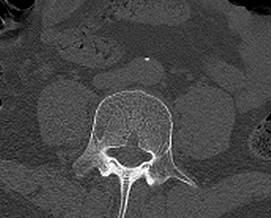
CT of the lumbar spine, three planes.
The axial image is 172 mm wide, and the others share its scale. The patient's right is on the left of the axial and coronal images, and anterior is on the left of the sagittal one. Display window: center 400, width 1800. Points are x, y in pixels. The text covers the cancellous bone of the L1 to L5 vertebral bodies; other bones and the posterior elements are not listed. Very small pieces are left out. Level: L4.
Image 1, axial: body of L4 at (128, 114).
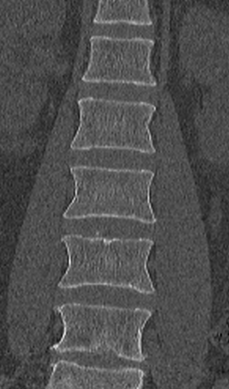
Image 2, coronal: body of L1 at (112, 60); body of L2 at (104, 123); body of L3 at (124, 193); body of L4 at (92, 260); body of L5 at (116, 329).
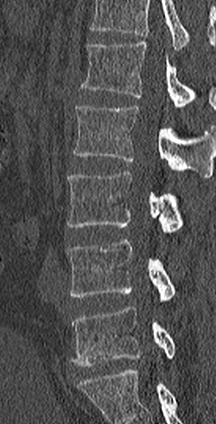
Image 3, sagittal: body of L1 at (113, 67); body of L2 at (102, 131); body of L3 at (94, 198); body of L4 at (93, 266); body of L5 at (109, 335).
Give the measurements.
- Trabecular attenuation: 140 HU at L1, 150 HU at L2, 140 HU at L3, 140 HU at L4 and 140 HU at L5.
- The angle from the top of L1 to the bottom of L5 measures less than 10°.
- Heights of L3 within the cortex: about 32 mm anterior, 28 mm central, 32 mm posterior.
- Heights of L5 within the cortex: about 29 mm anterior, 26 mm central, 30 mm posterior.